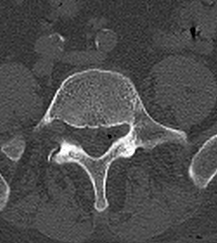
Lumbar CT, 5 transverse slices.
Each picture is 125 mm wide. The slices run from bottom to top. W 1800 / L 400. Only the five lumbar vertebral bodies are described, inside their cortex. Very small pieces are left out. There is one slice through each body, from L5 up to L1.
Image 1, axial: L5, about 200 HU.
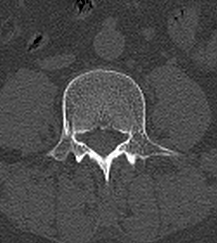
Image 2, axial: L4, about 160 HU.
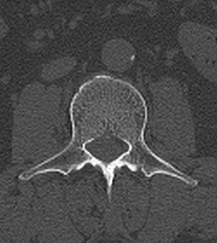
Image 3, axial: L3, about 150 HU.
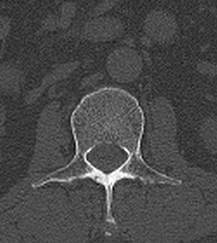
Image 4, axial: L2, about 160 HU.
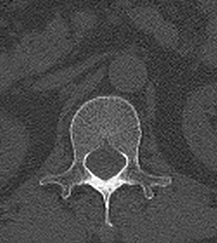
Image 5, axial: L1, about 170 HU.
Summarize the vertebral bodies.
Trabecular attenuation: 180 HU at L1, 160 HU at L2, 160 HU at L3, 160 HU at L4 and 190 HU at L5.